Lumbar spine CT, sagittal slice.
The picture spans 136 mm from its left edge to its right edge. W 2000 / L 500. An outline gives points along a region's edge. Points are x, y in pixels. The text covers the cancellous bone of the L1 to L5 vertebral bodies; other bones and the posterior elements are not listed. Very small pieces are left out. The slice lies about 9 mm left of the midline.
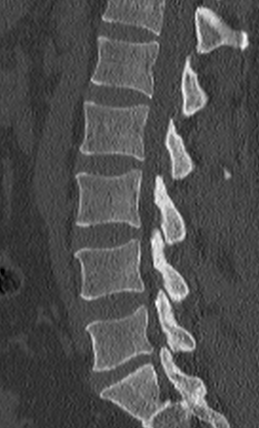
The slice cuts through L1, L2, L3, L4 and L5. Trabecular attenuation: 250 HU at L1, 260 HU at L2, 250 HU at L3, 250 HU at L4 and 250 HU at L5.
Position of the L1 body: outline (101, 39) (156, 43) (149, 67) (150, 94) (131, 85) (104, 85) (94, 80) (101, 60).
Position of the L2 body: outline (88, 102) (114, 110) (146, 107) (140, 132) (142, 159) (82, 150) (87, 137).
The L3 body is at outline (134, 171) (140, 173) (136, 203) (138, 226) (128, 222) (79, 223) (80, 174) (120, 178).
L4 body: outline (133, 241) (138, 243) (137, 273) (142, 290) (85, 298) (79, 253) (87, 248) (123, 247).
The L5 body is at outline (142, 307) (146, 315) (144, 337) (150, 351) (134, 353) (112, 368) (97, 370) (95, 343) (89, 326) (100, 321) (121, 321) (137, 313).